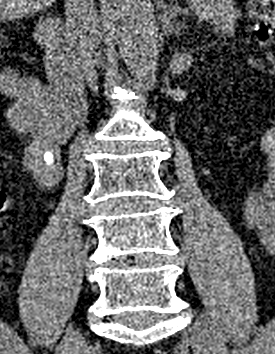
Lumbar spine CT, coronal slice.
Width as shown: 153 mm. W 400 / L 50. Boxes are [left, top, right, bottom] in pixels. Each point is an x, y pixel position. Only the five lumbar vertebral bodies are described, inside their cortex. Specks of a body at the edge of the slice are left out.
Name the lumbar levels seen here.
L2, L3, L4 and L5.
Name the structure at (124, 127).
The body of L2.
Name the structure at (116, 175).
The body of L3.
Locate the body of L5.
Box [95, 267, 181, 314].
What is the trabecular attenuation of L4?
Trabecular attenuation at L4 is about 110 HU.